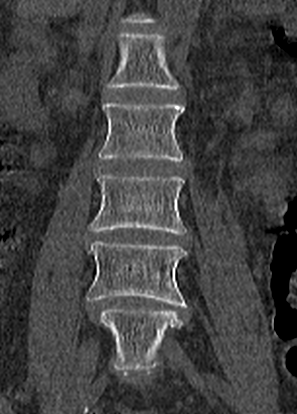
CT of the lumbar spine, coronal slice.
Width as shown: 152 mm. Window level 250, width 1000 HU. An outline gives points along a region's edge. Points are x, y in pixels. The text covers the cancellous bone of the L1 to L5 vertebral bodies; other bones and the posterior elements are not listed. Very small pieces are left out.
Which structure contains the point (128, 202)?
The body of L3.
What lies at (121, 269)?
The body of L4.
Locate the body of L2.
Outline 105,107 179,108 172,124 172,136 181,158 102,158 101,152 105,150 111,131 109,114.
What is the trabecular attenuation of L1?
Trabecular attenuation at L1 is about 90 HU.